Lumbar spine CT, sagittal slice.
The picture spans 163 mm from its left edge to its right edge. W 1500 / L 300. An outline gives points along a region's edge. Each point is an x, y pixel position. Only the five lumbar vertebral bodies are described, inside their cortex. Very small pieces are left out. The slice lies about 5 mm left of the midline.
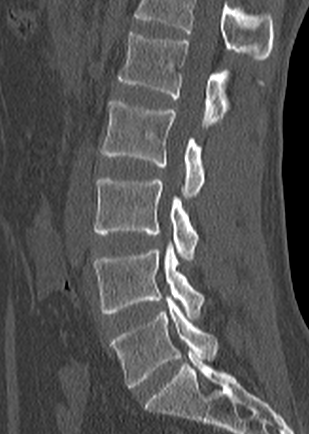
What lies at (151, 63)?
The L1 body.
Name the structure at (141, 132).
The L2 body.
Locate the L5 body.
Outline 159,316 164,316 165,336 177,358 163,360 138,382 127,384 126,367 121,354 113,344 127,333 154,323.
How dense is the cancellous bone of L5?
The cancellous bone of L5 measures about 160 HU.
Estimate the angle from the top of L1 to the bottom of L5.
Lordosis from the top of L1 to the bottom of L5 measures about 35°.